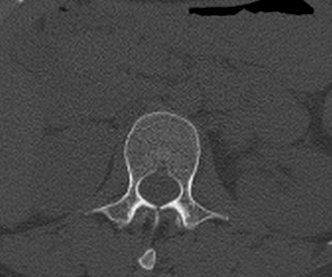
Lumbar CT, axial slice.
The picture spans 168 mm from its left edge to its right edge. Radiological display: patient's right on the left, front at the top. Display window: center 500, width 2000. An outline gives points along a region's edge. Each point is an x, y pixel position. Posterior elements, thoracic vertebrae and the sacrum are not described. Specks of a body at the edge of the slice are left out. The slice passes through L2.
The L2 vertebral body is shown. Cross-sectional area of the cancellous bone of L2: about 9.6 cm². The cancellous bone of L2 measures about 160 HU.
L2 body: outline 152,114 169,114 193,126 199,149 189,179 177,179 159,169 147,175 132,173 126,157 128,138 136,124.